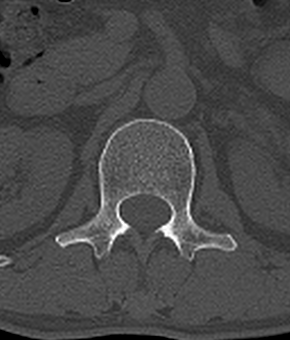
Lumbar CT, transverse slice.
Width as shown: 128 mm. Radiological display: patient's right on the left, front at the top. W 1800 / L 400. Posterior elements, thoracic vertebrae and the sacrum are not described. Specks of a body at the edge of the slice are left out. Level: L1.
The slice cuts through the L1 vertebral body. Cross-sectional area of the cancellous bone of L1: about 11.7 cm². Trabecular attenuation at L1 is about 140 HU.